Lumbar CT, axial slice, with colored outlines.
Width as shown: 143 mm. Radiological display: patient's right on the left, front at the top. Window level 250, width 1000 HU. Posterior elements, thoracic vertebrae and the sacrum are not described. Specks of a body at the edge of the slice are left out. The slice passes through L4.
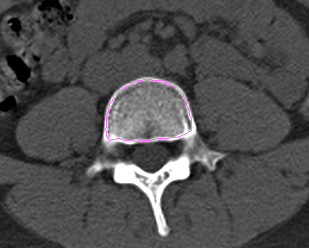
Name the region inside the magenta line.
The cancellous bone of the L4 vertebral body. Mean attenuation inside L4: about 270 HU.